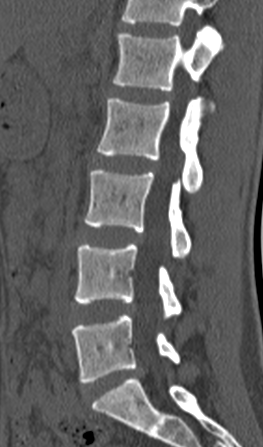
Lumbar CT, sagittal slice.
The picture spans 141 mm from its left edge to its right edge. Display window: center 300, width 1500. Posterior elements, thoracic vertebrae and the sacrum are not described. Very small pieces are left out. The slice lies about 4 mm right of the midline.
The slice cuts through L1, L2, L3, L4 and L5. Lordosis from the top of L1 to the bottom of L5 measures about 20°.